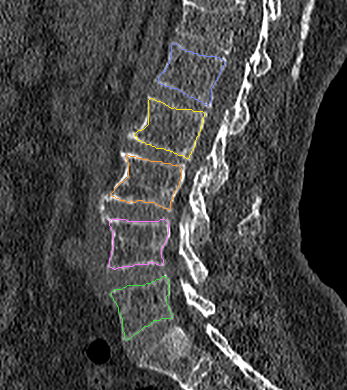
Lumbar CT, sagittal slice, with colored outlines.
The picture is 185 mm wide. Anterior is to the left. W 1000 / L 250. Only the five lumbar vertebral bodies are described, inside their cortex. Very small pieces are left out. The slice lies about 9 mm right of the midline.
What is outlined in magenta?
The cancellous bone of the L4 body. The cancellous bone of L4 measures about 70 HU.
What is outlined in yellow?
The L2 body. The cancellous bone of L2 measures about 60 HU.
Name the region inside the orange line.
The L3 body. Mean attenuation inside L3: about 80 HU.
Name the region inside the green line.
The cancellous bone of the L5 body.
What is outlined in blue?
The cancellous bone of the L1 body. Trabecular attenuation at L1 is about 80 HU.